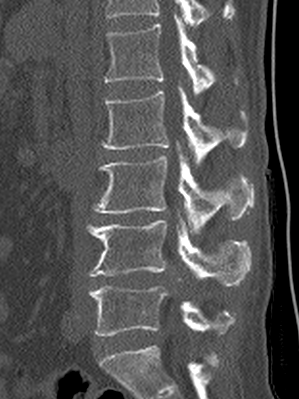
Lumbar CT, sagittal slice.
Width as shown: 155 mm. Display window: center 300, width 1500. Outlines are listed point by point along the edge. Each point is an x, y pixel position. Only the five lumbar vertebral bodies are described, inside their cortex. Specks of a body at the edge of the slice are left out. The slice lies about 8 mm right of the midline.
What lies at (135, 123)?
The L2 body.
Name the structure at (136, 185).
The L3 body.
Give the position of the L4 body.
Outline (159, 223) (165, 224) (159, 248) (159, 256) (163, 262) (161, 269) (135, 267) (110, 275) (93, 274) (110, 250) (105, 230) (114, 227) (151, 228).
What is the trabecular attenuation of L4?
Trabecular attenuation at L4 is about 90 HU.